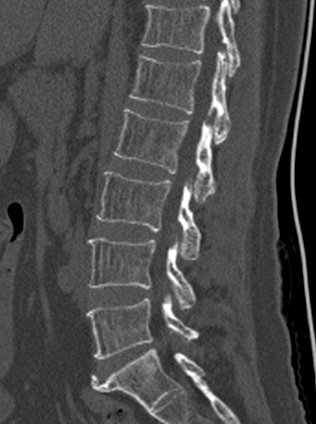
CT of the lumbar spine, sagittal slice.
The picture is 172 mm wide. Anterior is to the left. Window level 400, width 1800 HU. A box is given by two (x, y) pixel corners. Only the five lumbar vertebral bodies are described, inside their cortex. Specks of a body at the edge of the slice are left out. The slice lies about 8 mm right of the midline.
- Lumbar vertebral bodies on this slice: L1, L2, L3, L4 and L5.
- The cancellous bone measures about 90 HU at L1, 90 HU at L2, 100 HU at L3, 120 HU at L4 and 140 HU at L5.
Position of the L1 body: box (132, 58)-(198, 111).
L2 body: box (117, 111)-(185, 172).
L3 body: box (100, 174)-(169, 229).
L4 body: box (91, 240)-(152, 286).
L5 body: box (93, 302)-(150, 358).